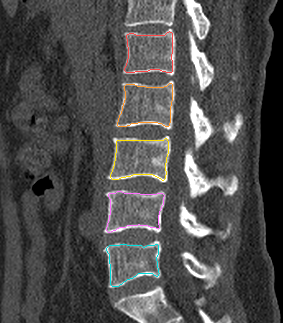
CT of the lumbar spine, sagittal slice, with outlines drawn in.
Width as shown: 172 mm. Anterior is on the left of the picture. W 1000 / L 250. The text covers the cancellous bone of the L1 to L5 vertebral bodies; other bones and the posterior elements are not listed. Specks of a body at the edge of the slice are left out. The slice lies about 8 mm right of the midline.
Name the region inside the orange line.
The L2 body.
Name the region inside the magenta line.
The cancellous bone of the L4 body. The cancellous bone of L4 measures about 170 HU.
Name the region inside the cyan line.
The L5 body. The cancellous bone of L5 measures about 180 HU.
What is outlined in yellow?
The cancellous bone of the L3 body.
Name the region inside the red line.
The L1 body.